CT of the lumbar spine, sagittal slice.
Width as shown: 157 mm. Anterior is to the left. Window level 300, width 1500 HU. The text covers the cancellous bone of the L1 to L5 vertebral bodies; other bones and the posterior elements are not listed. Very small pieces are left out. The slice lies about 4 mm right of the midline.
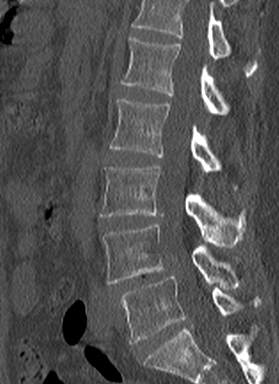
The slice cuts through L1, L2, L3, L4 and L5. The cancellous bone measures about 140 HU at L1, 130 HU at L2, 120 HU at L3, 120 HU at L4 and 120 HU at L5. The angle between the upper endplate of L1 and the lower endplate of L5 is about 35°.